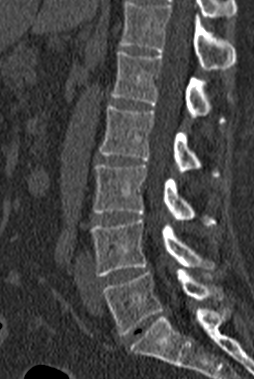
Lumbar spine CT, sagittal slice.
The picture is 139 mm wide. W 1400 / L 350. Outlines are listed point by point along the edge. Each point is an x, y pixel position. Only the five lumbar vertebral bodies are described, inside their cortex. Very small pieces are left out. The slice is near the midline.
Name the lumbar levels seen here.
L1, L2, L3, L4 and L5.
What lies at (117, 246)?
The body of L4.
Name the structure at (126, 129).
The body of L2.
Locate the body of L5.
Outline (146, 275) (151, 279) (151, 293) (160, 311) (143, 317) (122, 333) (105, 292) (110, 287) (135, 282).
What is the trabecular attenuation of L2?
The cancellous bone of L2 measures about 170 HU.
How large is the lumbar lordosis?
Lordosis from the top of L1 to the bottom of L5 measures about 35°.